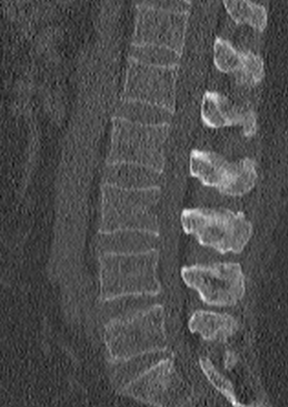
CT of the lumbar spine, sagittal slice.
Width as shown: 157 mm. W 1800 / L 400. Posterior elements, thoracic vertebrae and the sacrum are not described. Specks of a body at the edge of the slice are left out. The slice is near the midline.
The slice cuts through L1, L2, L3, L4 and L5. Trabecular attenuation: 100 HU at L1, 90 HU at L2, 100 HU at L3, 90 HU at L4 and 90 HU at L5. Heights of L5 within the cortex: about 23 mm anterior, 22 mm central, 23 mm posterior.